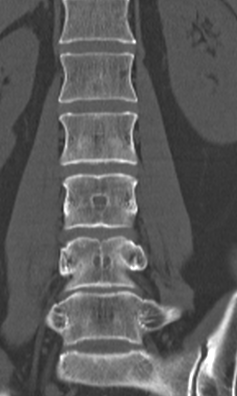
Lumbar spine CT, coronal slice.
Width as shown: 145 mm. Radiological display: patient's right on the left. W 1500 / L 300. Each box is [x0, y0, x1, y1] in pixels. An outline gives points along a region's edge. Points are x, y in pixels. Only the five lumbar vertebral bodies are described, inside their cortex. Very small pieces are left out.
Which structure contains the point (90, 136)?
The L2 vertebral body.
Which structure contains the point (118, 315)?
The L5 vertebral body.
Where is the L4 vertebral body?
Outline 82,239 88,239 95,242 95,250 89,256 87,266 94,273 98,273 100,270 105,270 109,274 117,273 126,283 125,284 112,285 97,282 89,285 74,285 83,274 83,270 80,267 72,270 63,270 62,254 64,250 67,250 75,241; box [113, 240, 142, 265].
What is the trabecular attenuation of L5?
Mean attenuation inside L5: about 150 HU.